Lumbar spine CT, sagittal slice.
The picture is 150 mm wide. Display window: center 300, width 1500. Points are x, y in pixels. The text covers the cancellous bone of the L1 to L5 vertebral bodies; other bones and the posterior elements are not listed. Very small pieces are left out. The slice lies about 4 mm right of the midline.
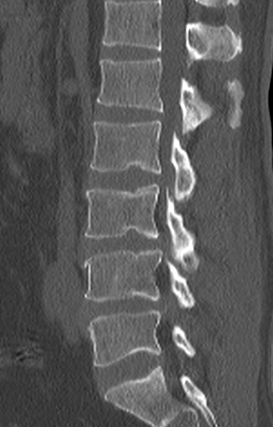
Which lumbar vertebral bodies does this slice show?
L1, L2, L3, L4 and L5.
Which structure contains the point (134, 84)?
The body of L1.
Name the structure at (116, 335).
The body of L5.
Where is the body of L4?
(111, 275).
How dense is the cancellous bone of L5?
Mean attenuation inside L5: about 160 HU.
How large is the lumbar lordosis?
The angle between the upper endplate of L1 and the lower endplate of L5 is about 15°.